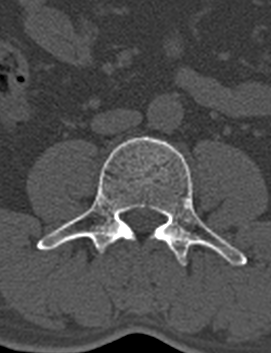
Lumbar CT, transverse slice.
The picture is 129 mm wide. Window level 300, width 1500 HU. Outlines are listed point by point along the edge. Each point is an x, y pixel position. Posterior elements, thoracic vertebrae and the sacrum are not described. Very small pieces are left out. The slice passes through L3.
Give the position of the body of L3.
Outline (137, 140) (161, 142) (182, 157) (190, 185) (186, 217) (173, 217) (149, 204) (130, 205) (116, 214) (96, 209) (110, 158).
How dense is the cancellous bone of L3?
Trabecular attenuation at L3 is about 150 HU.